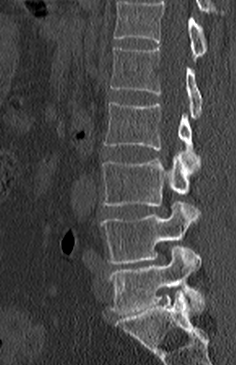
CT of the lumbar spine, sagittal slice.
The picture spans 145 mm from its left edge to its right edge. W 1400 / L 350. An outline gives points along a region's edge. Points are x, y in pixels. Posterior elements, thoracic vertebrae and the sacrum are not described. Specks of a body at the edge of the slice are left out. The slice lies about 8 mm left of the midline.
The slice cuts through L1, L2, L3, L4 and L5. The cancellous bone measures about 110 HU at L1, 100 HU at L2, 110 HU at L3, 110 HU at L4 and 200 HU at L5.
The L1 body is at outline 116,48 130,52 157,51 158,65 153,73 158,80 158,94 112,87.
L2 body: outline 111,104 135,109 158,107 156,131 159,147 142,144 107,146 105,144 112,119.
Position of the L3 body: outline 155,161 161,173 158,205 106,204 104,164 143,165.
L4 body: outline 147,217 156,217 163,228 152,248 155,256 112,263 104,224 110,219 129,221.
The L5 body is at outline 153,268 162,274 155,294 157,300 141,309 135,309 130,316 115,311 117,287 113,275 118,271 131,272.